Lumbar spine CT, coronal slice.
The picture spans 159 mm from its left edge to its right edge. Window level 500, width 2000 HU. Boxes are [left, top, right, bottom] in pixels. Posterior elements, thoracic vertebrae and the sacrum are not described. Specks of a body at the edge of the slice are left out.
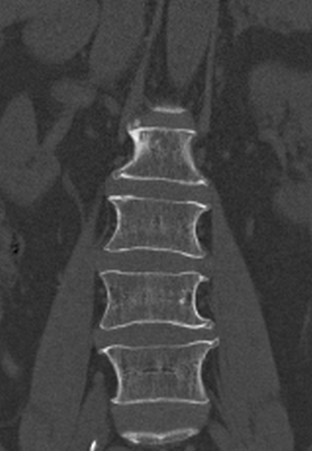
- Lumbar vertebral bodies on this slice: L2, L3, L4 and L5.
- Trabecular attenuation: 110 HU at L2, 120 HU at L3, 140 HU at L4 and 120 HU at L5.
Position of the L2 vertebral body: box [127, 129, 200, 184].
L3 vertebral body: box [108, 199, 202, 257].
The L4 vertebral body is at box [103, 272, 204, 329].
Position of the L5 vertebral body: box [108, 343, 210, 404].